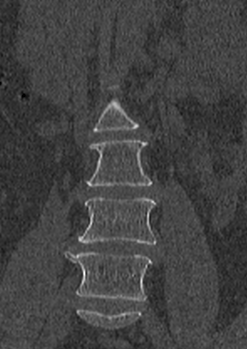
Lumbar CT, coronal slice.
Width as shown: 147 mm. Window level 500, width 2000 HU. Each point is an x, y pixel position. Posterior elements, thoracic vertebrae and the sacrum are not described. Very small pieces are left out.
The slice cuts through L2, L3, L4 and L5. Trabecular attenuation: 100 HU at L3, 130 HU at L4 and 100 HU at L5.
The L2 vertebral body is at (113, 119).
Position of the L3 vertebral body: (118, 165).
Position of the L4 vertebral body: (111, 218).
The L5 vertebral body is at (111, 275).